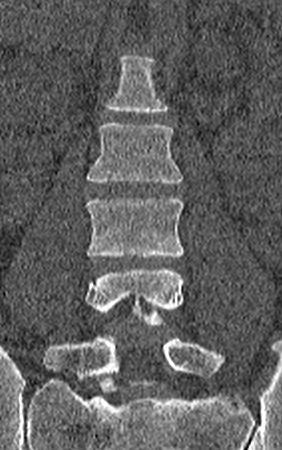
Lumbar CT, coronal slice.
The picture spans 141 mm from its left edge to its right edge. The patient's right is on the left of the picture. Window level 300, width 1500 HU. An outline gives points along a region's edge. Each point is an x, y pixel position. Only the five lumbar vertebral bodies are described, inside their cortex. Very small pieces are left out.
Findings: The slice shows the L1, L2, L3 and L4 vertebral bodies. The cancellous bone measures about 260 HU at L1, 240 HU at L2, 260 HU at L3 and 380 HU at L4.
L1 vertebral body: outline (128, 57) (146, 57) (151, 63) (142, 67) (147, 71) (151, 95) (165, 107) (165, 111) (152, 108) (136, 111) (109, 107) (113, 98) (119, 96) (125, 82) (123, 76) (127, 72) (125, 60).
Position of the L2 vertebral body: outline (106, 125) (171, 129) (167, 155) (181, 179) (177, 183) (163, 179) (91, 181) (89, 174) (103, 156) (101, 130).
L3 vertebral body: outline (156, 199) (181, 203) (175, 223) (175, 239) (181, 252) (177, 257) (153, 249) (141, 249) (135, 253) (109, 251) (94, 257) (89, 254) (95, 234) (93, 214) (88, 206) (92, 201) (142, 203).
The L4 vertebral body is at outline (114, 273) (171, 273) (179, 281) (176, 292) (181, 303) (164, 305) (140, 291) (119, 295) (107, 305) (94, 301) (89, 296) (91, 288).